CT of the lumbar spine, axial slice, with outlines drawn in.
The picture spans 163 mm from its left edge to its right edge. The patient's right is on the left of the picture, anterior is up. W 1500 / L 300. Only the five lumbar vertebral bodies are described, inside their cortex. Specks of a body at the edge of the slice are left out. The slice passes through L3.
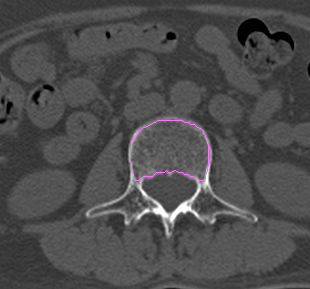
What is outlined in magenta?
The cancellous bone of the body of L3.